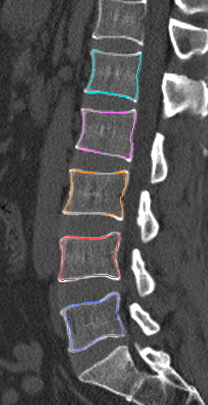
Lumbar CT, sagittal slice, with outlines drawn in.
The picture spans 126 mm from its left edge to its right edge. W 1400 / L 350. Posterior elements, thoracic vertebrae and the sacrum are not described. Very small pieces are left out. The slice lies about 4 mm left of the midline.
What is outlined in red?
The body of L4.
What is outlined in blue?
The body of L5. Trabecular attenuation at L5 is about 160 HU.
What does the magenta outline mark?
The cancellous bone of the body of L2.
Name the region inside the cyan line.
The cancellous bone of the body of L1.
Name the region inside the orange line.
The cancellous bone of the body of L3. Mean attenuation inside L3: about 150 HU.